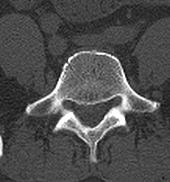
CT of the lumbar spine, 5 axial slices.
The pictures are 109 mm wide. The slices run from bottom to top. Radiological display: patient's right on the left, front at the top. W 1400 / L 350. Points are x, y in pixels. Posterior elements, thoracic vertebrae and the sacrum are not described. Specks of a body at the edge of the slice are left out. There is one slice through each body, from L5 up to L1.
Image 1, axial: body of L5 at (89, 77).
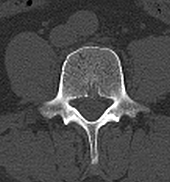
Image 2, axial: body of L4 at (89, 70).
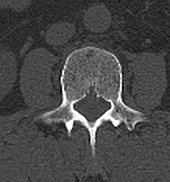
Image 3, axial: body of L3 at (87, 70).
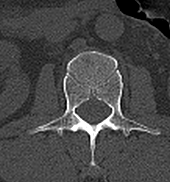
Image 4, axial: body of L2 at (90, 74).
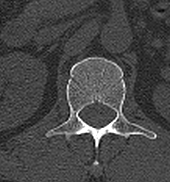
Image 5, axial: body of L1 at (95, 79).
Trabecular attenuation: 190 HU at L1, 190 HU at L2, 180 HU at L3, 180 HU at L4 and 180 HU at L5.